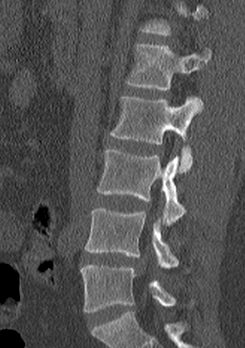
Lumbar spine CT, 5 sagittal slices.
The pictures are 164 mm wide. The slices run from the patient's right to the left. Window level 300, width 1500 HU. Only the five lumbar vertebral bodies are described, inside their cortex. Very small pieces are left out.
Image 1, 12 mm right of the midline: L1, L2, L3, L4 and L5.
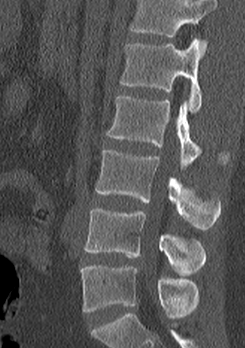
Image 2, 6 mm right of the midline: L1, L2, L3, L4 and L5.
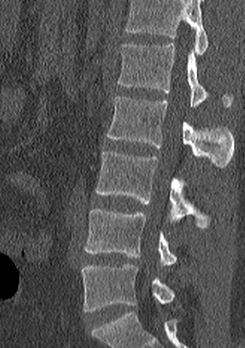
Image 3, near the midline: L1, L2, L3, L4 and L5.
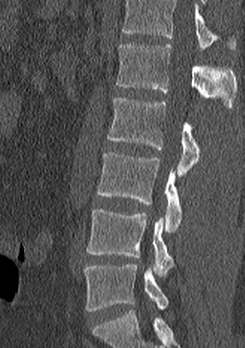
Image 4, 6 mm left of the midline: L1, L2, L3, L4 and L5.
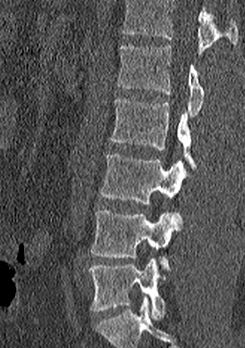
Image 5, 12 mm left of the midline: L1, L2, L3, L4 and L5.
Summary: Trabecular attenuation: 170 HU at L1, 170 HU at L2, 170 HU at L3, 180 HU at L4 and 190 HU at L5. Lordosis from the top of L1 to the bottom of L5 measures about 10°. Inside its endplates, L3 is about 27 mm high at the front, 24 mm centrally and 29 mm at the back. Heights of L4 within the cortex: about 29 mm anterior, 23 mm central, 27 mm posterior.